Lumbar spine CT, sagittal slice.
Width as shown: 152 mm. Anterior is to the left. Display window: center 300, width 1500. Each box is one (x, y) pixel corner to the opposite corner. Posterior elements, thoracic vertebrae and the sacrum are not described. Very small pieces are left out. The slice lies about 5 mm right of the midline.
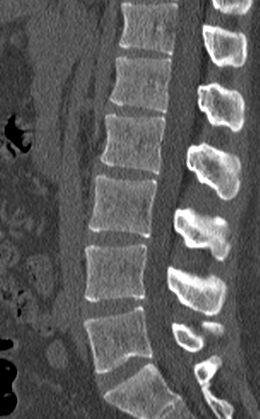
The slice cuts through L1, L2, L3, L4 and L5. The angle between the upper endplate of L1 and the lower endplate of L5 is about 25°. Heights of L3 within the cortex: about 31 mm anterior, 28 mm central, 30 mm posterior.
{"L1 vertebral body": "box (112, 59) to (169, 109)", "L2 vertebral body": "box (104, 117) to (162, 171)", "L3 vertebral body": "box (92, 176) to (154, 232)", "L4 vertebral body": "box (87, 246) to (143, 299)", "L5 vertebral body": "box (87, 309) to (150, 372)"}